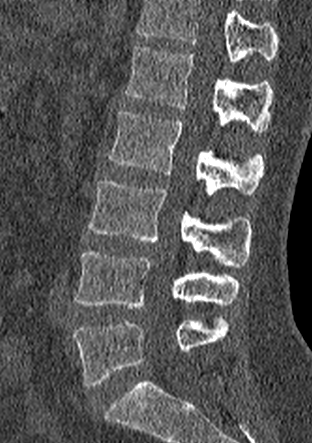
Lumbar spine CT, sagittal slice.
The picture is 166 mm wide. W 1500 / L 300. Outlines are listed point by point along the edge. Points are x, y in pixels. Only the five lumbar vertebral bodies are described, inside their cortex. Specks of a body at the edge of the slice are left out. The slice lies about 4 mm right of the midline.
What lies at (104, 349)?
The body of L5.
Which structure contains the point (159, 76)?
The body of L1.
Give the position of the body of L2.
Outline 120,111 142,117 181,122 176,140 170,149 168,174 162,170 111,160 119,137.
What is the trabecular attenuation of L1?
The cancellous bone of L1 measures about 180 HU.
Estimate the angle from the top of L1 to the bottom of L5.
The angle between the upper endplate of L1 and the lower endplate of L5 is about 30°.